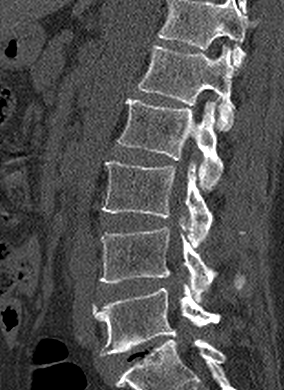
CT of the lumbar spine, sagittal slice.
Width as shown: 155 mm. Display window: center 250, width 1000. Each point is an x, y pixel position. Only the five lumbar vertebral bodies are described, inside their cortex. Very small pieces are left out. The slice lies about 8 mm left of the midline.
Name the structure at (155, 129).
The L2 vertebral body.
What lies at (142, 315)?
The L5 vertebral body.
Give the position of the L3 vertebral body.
(144, 190).
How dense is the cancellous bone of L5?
The cancellous bone of L5 measures about 90 HU.